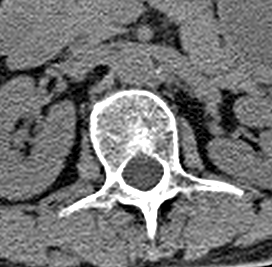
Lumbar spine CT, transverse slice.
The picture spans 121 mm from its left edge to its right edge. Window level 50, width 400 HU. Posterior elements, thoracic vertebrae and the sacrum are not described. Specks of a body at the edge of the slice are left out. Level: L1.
- The L1 vertebral body is shown.
- The cancellous bone of L1 covers about 9.2 cm² here.
- Mean attenuation inside L1: about 130 HU.